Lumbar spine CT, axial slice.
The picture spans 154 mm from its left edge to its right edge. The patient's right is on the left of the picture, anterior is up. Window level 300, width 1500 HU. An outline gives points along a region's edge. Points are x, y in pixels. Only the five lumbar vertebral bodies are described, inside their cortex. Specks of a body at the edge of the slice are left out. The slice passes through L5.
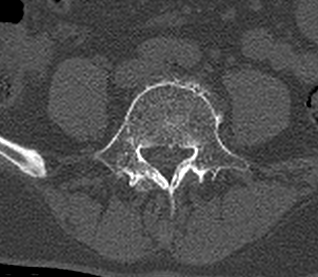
The L5 vertebral body is shown. Here it is about 49 mm across and 31 mm from front to back. The cancellous bone of L5 measures about 120 HU.
The L5 vertebral body is at outline 163,84 199,90 216,117 215,148 175,142 126,148 116,143 134,102.